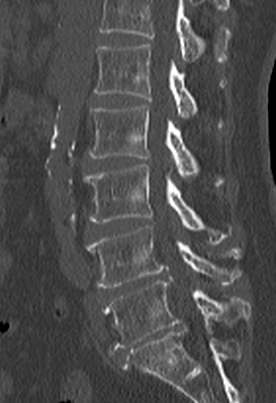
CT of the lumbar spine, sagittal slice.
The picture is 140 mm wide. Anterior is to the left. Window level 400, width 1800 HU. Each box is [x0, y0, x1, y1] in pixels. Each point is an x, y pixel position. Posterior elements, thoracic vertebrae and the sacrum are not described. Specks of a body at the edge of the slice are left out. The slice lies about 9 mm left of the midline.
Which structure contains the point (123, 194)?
The body of L3.
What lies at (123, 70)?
The body of L1.
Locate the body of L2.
Box [93, 107, 147, 157].
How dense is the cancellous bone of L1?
The cancellous bone of L1 measures about 120 HU.